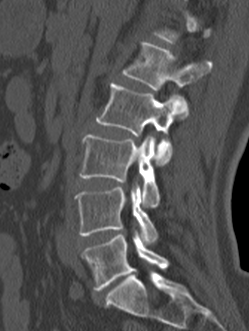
CT of the lumbar spine, 7 sagittal slices.
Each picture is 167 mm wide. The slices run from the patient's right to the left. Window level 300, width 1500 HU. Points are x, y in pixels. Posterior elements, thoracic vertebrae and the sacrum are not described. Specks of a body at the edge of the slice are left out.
Image 1, 12 mm right of the midline: L1 vertebral body at (147, 73); L2 vertebral body at (128, 109); L3 vertebral body at (110, 158); L4 vertebral body at (100, 210); L5 vertebral body at (109, 260).
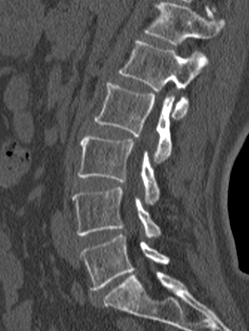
Image 2, 8 mm right of the midline: L1 vertebral body at (153, 65); L2 vertebral body at (125, 109); L3 vertebral body at (102, 157); L4 vertebral body at (96, 210); L5 vertebral body at (106, 261).
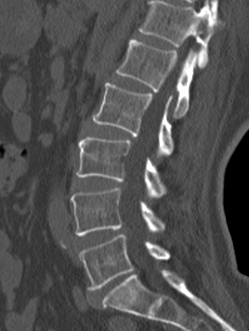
Image 3, 4 mm right of the midline: L1 vertebral body at (149, 65); L2 vertebral body at (121, 108); L3 vertebral body at (98, 156); L4 vertebral body at (94, 210); L5 vertebral body at (103, 262).
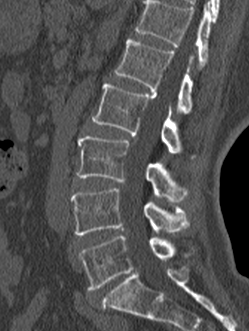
Image 4, near the midline: L1 vertebral body at (143, 63); L2 vertebral body at (119, 108); L3 vertebral body at (98, 155); L4 vertebral body at (93, 211); L5 vertebral body at (103, 262).
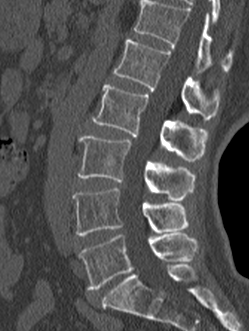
Image 5, 4 mm left of the midline: L1 vertebral body at (142, 63); L2 vertebral body at (121, 109); L3 vertebral body at (102, 157); L4 vertebral body at (95, 211); L5 vertebral body at (104, 261).
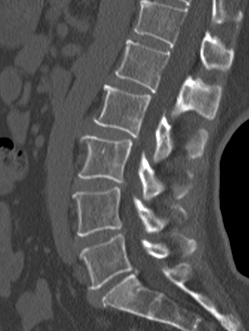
Image 6, 8 mm left of the midline: L1 vertebral body at (142, 64); L2 vertebral body at (122, 110); L3 vertebral body at (106, 157); L4 vertebral body at (98, 210); L5 vertebral body at (104, 260).
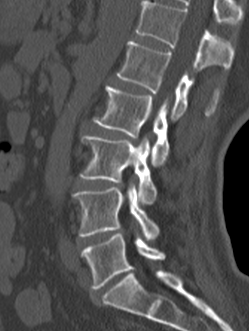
Image 7, 12 mm left of the midline: L1 vertebral body at (144, 66); L2 vertebral body at (128, 111); L3 vertebral body at (110, 155); L4 vertebral body at (101, 208); L5 vertebral body at (107, 258).
Summary: Trabecular attenuation: 130 HU at L1, 130 HU at L2, 120 HU at L3, 120 HU at L4 and 130 HU at L5. Lordosis from the top of L1 to the bottom of L5 measures about 45°. Inside its endplates, L2 is about 26 mm high at the front, 23 mm centrally and 26 mm at the back. Heights of L1 within the cortex: about 24 mm anterior, 23 mm central, 24 mm posterior.